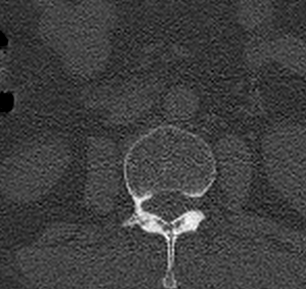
Lumbar spine CT, axial slice.
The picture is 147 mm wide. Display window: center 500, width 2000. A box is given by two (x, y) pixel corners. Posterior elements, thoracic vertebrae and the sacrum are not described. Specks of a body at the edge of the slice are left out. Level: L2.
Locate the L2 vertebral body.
Box (126, 128)-(214, 197).
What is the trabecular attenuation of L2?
Mean attenuation inside L2: about 70 HU.